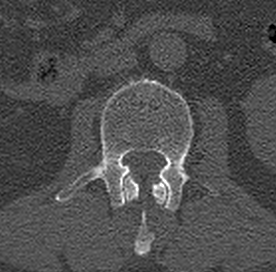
Lumbar CT, transverse slice.
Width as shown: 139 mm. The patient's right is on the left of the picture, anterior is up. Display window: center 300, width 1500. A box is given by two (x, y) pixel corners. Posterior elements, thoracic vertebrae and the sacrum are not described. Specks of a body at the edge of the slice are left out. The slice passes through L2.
The slice cuts through the L2 vertebral body. Here it is about 44 mm across and 39 mm from front to back. The cancellous bone of L2 measures about 100 HU.
L2 vertebral body: box (103, 83)-(190, 160).